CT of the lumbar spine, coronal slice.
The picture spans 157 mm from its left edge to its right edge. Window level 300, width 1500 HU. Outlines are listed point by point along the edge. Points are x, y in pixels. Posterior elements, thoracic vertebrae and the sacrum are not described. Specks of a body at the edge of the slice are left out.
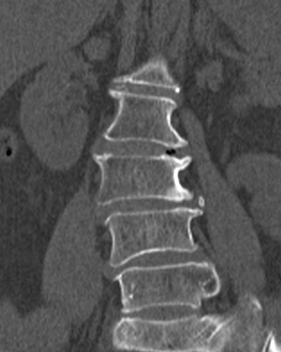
The body of L1 is at outline (149, 68) (161, 68) (173, 86) (156, 86) (147, 82) (136, 82) (132, 80) (134, 75).
Position of the body of L2: outline (125, 95) (172, 102) (167, 117) (177, 143) (110, 138) (109, 131) (114, 128) (122, 111) (132, 103).
Position of the body of L3: outline (104, 156) (171, 159) (179, 163) (174, 173) (174, 195) (140, 195) (102, 204) (100, 194) (104, 186) (104, 169) (100, 158).
The body of L4 is at outline (182, 208) (193, 211) (186, 227) (193, 249) (141, 249) (126, 257) (120, 265) (113, 264) (114, 234) (108, 222) (113, 215).
The body of L5 is at outline (185, 265) (208, 267) (211, 273) (197, 294) (197, 303) (161, 303) (127, 310) (123, 271).
Findings: Lumbar vertebral bodies on this slice: L1, L2, L3, L4 and L5. The cancellous bone measures about 80 HU at L2, 100 HU at L3, 120 HU at L4 and 100 HU at L5.